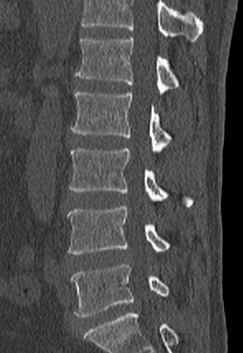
Lumbar spine CT, sagittal slice.
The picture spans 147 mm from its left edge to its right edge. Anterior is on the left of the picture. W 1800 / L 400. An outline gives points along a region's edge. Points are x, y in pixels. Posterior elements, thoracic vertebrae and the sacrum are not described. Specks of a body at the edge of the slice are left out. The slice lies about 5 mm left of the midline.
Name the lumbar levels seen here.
L1, L2, L3, L4 and L5.
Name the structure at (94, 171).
The L3 body.
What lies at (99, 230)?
The L4 body.
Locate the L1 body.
Outline (83, 39) (92, 41) (130, 39) (132, 41) (129, 55) (130, 81) (98, 81) (80, 77) (84, 64).
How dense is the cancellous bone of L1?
The cancellous bone of L1 measures about 190 HU.